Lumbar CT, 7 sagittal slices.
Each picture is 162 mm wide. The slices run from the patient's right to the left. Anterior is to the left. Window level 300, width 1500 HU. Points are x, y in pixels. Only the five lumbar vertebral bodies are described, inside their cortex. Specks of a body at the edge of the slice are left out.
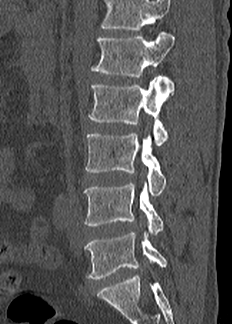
Image 1, 12 mm right of the midline: body of L1 at (123, 57); body of L2 at (113, 103); body of L3 at (106, 153); body of L4 at (105, 204); body of L5 at (109, 254).
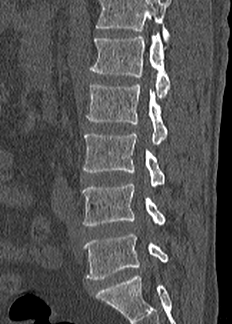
Image 2, 8 mm right of the midline: body of L1 at (122, 57); body of L2 at (109, 103); body of L3 at (104, 153); body of L4 at (103, 205); body of L5 at (105, 256).
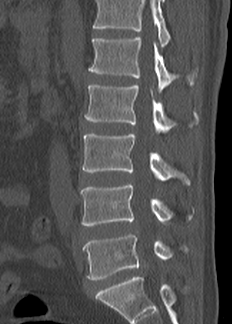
Image 3, 4 mm right of the midline: body of L1 at (118, 57); body of L2 at (109, 103); body of L3 at (102, 153); body of L4 at (101, 205); body of L5 at (105, 256).
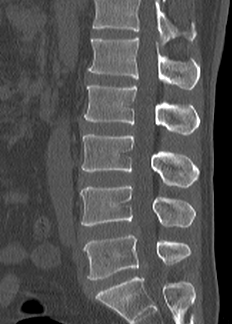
Image 4, near the midline: body of L1 at (115, 57); body of L2 at (106, 103); body of L3 at (102, 153); body of L4 at (101, 205); body of L5 at (106, 256).
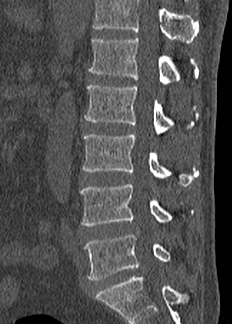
Image 5, 4 mm left of the midline: body of L1 at (115, 58); body of L2 at (107, 104); body of L3 at (103, 153); body of L4 at (101, 205); body of L5 at (107, 256).
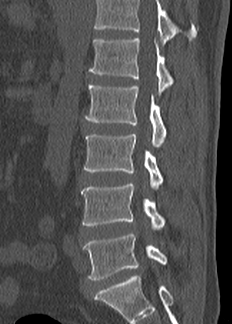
Image 6, 8 mm left of the midline: body of L1 at (114, 58); body of L2 at (109, 104); body of L3 at (105, 153); body of L4 at (103, 205); body of L5 at (108, 256).
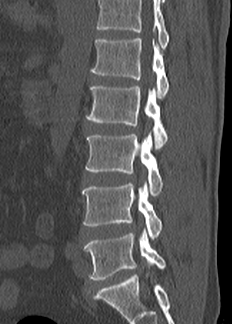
Image 7, 12 mm left of the midline: body of L1 at (115, 58); body of L2 at (111, 104); body of L3 at (107, 153); body of L4 at (105, 205); body of L5 at (109, 256).
Trabecular attenuation: 190 HU at L1, 190 HU at L2, 180 HU at L3, 180 HU at L4 and 180 HU at L5. The angle between the upper endplate of L1 and the lower endplate of L5 is about 20°. Inside its endplates, L1 is about 24 mm high at the front, 24 mm centrally and 25 mm at the back. Heights of L3 within the cortex: about 25 mm anterior, 22 mm central, 23 mm posterior.